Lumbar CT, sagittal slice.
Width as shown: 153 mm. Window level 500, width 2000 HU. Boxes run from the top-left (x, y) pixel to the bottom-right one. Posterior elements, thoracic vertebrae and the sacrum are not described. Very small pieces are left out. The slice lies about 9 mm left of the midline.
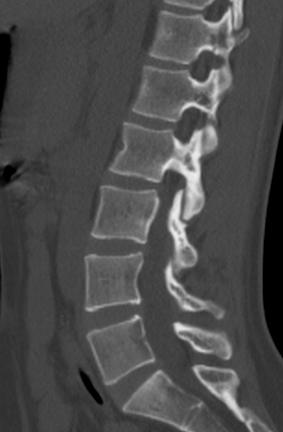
The L1 vertebral body is at box (135, 68) to (195, 120).
L2 vertebral body: box (112, 125) to (181, 180).
L3 vertebral body: box (94, 188) to (156, 240).
Position of the L4 vertebral body: box (88, 255) to (142, 310).
The L5 vertebral body is at box (90, 319) to (151, 383).
The slice shows the L1, L2, L3, L4 and L5 vertebral bodies. Trabecular attenuation: 180 HU at L1, 200 HU at L2, 230 HU at L3, 230 HU at L4 and 230 HU at L5.